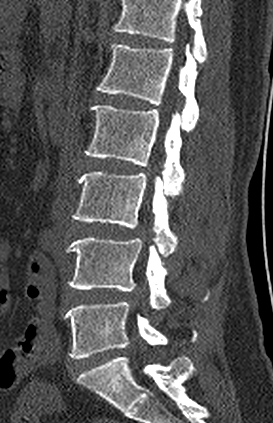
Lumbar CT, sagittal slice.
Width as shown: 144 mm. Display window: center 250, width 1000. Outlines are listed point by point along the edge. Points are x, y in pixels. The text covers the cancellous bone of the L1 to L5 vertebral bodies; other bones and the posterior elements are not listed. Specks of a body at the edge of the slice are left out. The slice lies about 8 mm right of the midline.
Findings: The slice shows the L1, L2, L3, L4 and L5 vertebral bodies. Trabecular attenuation: 210 HU at L1, 210 HU at L2, 220 HU at L3, 210 HU at L4 and 240 HU at L5.
Position of the L1 vertebral body: outline 116,45 131,51 170,51 158,102 100,88 113,68.
The L2 vertebral body is at outline 99,107 158,116 144,165 123,157 89,155 98,132.
L3 vertebral body: outline 92,175 143,178 133,224 77,216 86,197 86,179.
L4 vertebral body: outline 85,240 116,244 137,240 140,243 128,273 132,285 130,289 120,286 73,285 81,253 78,248 72,248.
L5 vertebral body: outline 119,304 127,306 123,321 123,334 127,343 76,358 73,355 75,327 71,313 84,306.